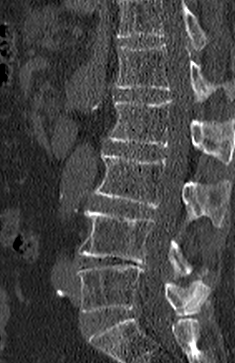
Lumbar CT, sagittal slice.
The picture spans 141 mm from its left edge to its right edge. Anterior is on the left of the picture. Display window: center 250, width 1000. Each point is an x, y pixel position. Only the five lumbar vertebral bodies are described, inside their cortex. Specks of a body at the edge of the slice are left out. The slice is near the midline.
- The slice cuts through L1, L2, L3, L4 and L5.
- Trabecular attenuation: 50 HU at L1, 60 HU at L2, 50 HU at L3, 40 HU at L4 and 40 HU at L5.
- The angle between the upper endplate of L1 and the lower endplate of L5 is under 10°.
- Heights of L3 within the cortex: about 22 mm anterior, 22 mm central, 28 mm posterior.
L1 vertebral body: (144, 67).
L2 vertebral body: (138, 123).
The L3 vertebral body is at (132, 180).
Position of the L4 vertebral body: (114, 235).
L5 vertebral body: (104, 287).